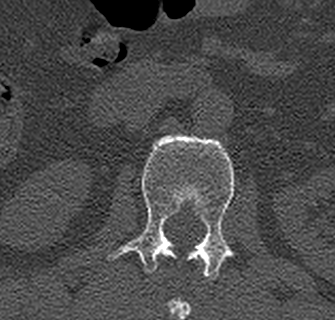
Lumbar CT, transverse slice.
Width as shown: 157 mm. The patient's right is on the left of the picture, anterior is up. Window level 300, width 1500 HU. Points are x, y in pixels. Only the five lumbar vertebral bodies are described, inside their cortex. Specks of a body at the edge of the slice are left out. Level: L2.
Body of L2: (181, 170).
Findings: The slice cuts through the L2 vertebral body. The cancellous bone of L2 covers about 12.4 cm² here. The cancellous bone of L2 measures about 130 HU.